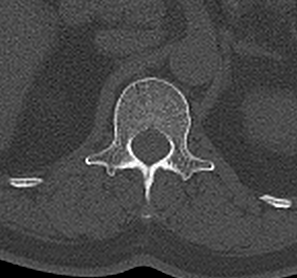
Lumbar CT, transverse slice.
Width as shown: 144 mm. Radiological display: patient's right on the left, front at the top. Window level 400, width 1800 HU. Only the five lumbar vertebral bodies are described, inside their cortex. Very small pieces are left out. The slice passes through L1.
- The L1 vertebral body is shown.
- It measures about 35 mm across and 32 mm from front to back on this slice.
- Trabecular attenuation at L1 is about 190 HU.